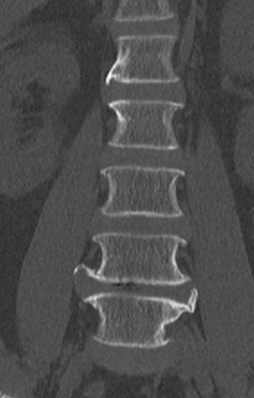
CT of the lumbar spine, coronal slice.
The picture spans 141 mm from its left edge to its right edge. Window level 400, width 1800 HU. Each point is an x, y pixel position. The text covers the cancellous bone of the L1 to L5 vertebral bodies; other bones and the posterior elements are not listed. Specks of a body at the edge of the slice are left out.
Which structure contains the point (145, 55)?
The L1 vertebral body.
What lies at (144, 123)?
The L2 vertebral body.
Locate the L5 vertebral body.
(130, 320).
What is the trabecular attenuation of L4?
The cancellous bone of L4 measures about 90 HU.